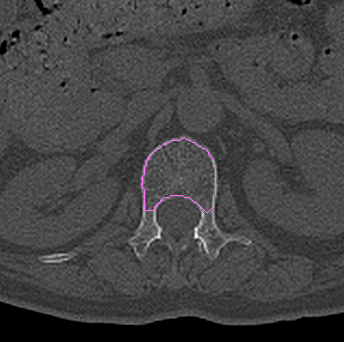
Lumbar spine CT, axial slice, with outlines drawn in.
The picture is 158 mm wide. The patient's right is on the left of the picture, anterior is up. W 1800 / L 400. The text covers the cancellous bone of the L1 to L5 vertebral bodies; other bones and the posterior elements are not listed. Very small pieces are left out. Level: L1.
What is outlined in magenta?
The L1 body. The cancellous bone of L1 measures about 70 HU.